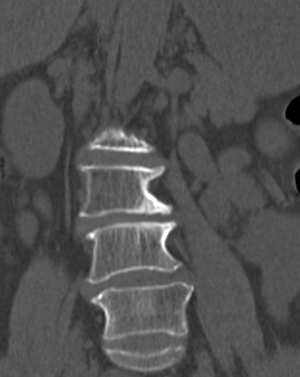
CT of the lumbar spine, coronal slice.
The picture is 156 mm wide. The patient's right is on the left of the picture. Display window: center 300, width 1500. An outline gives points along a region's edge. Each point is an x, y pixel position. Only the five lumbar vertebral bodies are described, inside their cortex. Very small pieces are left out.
The slice shows the L2, L3, L4 and L5 vertebral bodies. The cancellous bone measures about 70 HU at L3, 120 HU at L4 and 120 HU at L5.
L2 body: outline (120, 139) (126, 139) (136, 145) (131, 144) (127, 147) (121, 147) (118, 146).
Position of the L3 body: outline (94, 166) (152, 170) (153, 174) (143, 182) (143, 192) (151, 203) (145, 204) (139, 211) (108, 211) (94, 217) (85, 216) (91, 196) (91, 183) (85, 170).
The L4 body is at outline (148, 224) (167, 226) (162, 237) (162, 246) (175, 266) (171, 269) (156, 266) (119, 268) (105, 278) (92, 281) (97, 233) (104, 228).
The L5 body is at outline (174, 283) (191, 288) (181, 310) (183, 333) (161, 329) (107, 337) (108, 312) (97, 300) (107, 291) (160, 289).